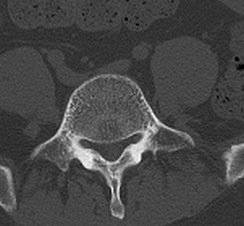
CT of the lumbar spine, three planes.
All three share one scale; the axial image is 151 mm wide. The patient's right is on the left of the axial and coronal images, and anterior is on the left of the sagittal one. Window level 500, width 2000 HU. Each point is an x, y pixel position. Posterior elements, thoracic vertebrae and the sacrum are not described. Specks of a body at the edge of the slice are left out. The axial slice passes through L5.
Image 1, axial: body of L5 at (107, 108).
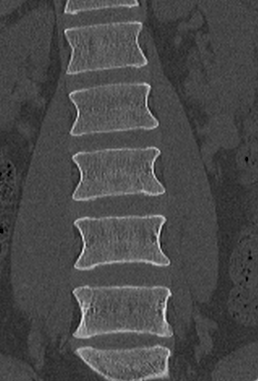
Image 2, coronal: body of L1 at (107, 45); body of L2 at (118, 107); body of L3 at (127, 170); body of L4 at (106, 239); body of L5 at (105, 308).
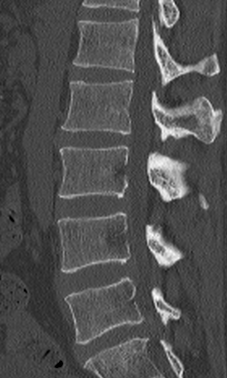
Image 3, sagittal: body of L1 at (109, 44); body of L2 at (94, 106); body of L3 at (87, 171); body of L4 at (83, 238); body of L5 at (96, 310).
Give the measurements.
The cancellous bone measures about 180 HU at L1, 180 HU at L2, 170 HU at L3, 180 HU at L4 and 180 HU at L5. The angle between the upper endplate of L1 and the lower endplate of L5 is about 25°. Inside its endplates, L3 is about 30 mm high at the front, 26 mm centrally and 30 mm at the back. Inside its endplates, L1 is about 27 mm high at the front, 27 mm centrally and 29 mm at the back.